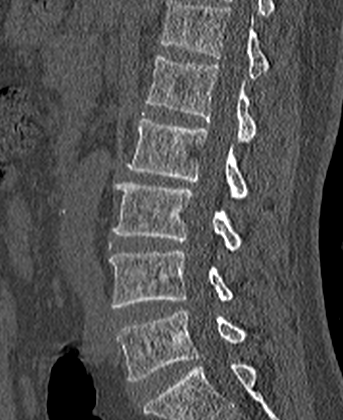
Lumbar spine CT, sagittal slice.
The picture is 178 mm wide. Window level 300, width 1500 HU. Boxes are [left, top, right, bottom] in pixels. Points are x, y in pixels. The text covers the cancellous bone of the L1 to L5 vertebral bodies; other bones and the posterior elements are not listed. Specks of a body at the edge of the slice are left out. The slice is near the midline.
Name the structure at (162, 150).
The L2 vertebral body.
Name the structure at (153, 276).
The L4 vertebral body.
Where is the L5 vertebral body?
Box [119, 313, 196, 380].
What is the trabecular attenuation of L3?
The cancellous bone of L3 measures about 170 HU.
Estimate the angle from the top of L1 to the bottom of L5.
Lordosis from the top of L1 to the bottom of L5 measures about 25°.